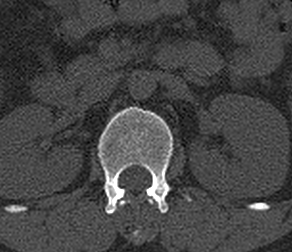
CT of the lumbar spine, transverse slice.
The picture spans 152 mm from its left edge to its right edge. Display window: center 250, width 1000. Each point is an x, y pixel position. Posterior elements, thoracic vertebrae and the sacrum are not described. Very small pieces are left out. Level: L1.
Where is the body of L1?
(133, 137).
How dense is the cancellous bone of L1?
The cancellous bone of L1 measures about 190 HU.